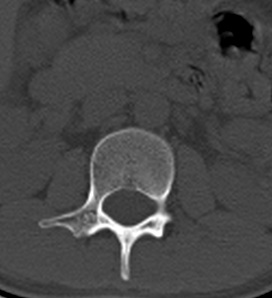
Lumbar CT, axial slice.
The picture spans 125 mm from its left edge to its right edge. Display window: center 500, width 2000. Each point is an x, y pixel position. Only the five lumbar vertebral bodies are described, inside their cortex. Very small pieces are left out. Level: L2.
The L2 vertebral body is shown. Cross-sectional area of the cancellous bone of L2: about 8.6 cm². The cancellous bone of L2 measures about 230 HU.
Position of the body of L2: (134, 158).